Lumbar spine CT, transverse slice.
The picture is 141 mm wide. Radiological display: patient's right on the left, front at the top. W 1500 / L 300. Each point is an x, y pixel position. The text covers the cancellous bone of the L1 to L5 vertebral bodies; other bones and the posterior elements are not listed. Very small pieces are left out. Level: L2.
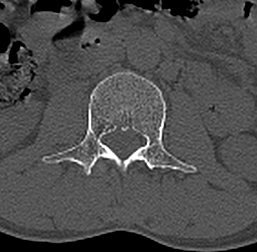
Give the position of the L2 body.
(125, 99).
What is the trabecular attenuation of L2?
The cancellous bone of L2 measures about 140 HU.